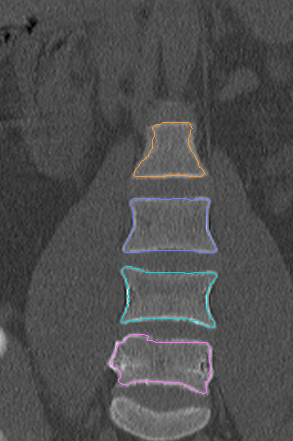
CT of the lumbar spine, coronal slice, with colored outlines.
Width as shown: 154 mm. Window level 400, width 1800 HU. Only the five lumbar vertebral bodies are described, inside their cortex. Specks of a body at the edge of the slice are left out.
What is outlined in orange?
The L2 vertebral body.
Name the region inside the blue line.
The cancellous bone of the L3 vertebral body.
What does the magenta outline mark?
The cancellous bone of the L5 vertebral body. Trabecular attenuation at L5 is about 260 HU.
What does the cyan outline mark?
The L4 vertebral body. Mean attenuation inside L4: about 180 HU.